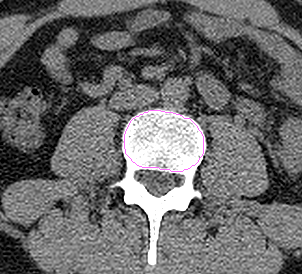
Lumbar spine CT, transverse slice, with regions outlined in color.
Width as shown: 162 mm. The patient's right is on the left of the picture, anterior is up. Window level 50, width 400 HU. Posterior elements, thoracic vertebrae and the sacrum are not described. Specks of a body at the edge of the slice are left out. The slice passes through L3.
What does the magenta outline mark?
The cancellous bone of the L3 body.